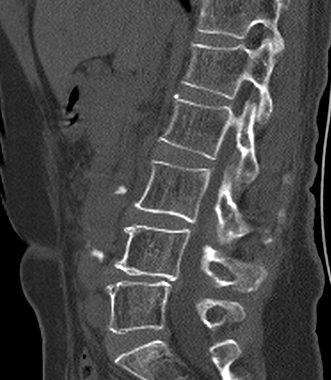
Lumbar spine CT, sagittal slice.
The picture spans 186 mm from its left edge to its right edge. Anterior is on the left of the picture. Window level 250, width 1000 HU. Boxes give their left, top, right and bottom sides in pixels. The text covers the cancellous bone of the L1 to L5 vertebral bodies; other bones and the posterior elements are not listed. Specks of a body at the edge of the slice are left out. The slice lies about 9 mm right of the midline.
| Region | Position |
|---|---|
| L1 vertebral body | box left=185, top=46, right=247, bottom=97 |
| L2 vertebral body | box left=163, top=102, right=230, bottom=157 |
| L3 vertebral body | box left=142, top=163, right=207, bottom=220 |
| L4 vertebral body | box left=125, top=227, right=188, bottom=277 |
| L5 vertebral body | box left=111, top=282, right=165, bottom=332 |
The slice shows the L1, L2, L3, L4 and L5 vertebral bodies. Trabecular attenuation: 60 HU at L1, 70 HU at L2, 60 HU at L3, 80 HU at L4 and 70 HU at L5.